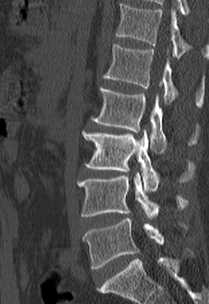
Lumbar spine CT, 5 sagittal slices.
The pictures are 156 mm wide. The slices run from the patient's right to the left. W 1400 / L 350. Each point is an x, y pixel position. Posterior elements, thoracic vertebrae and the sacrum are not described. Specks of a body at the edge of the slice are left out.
Image 1, 12 mm right of the midline: L1 body at (131, 65); L2 body at (120, 110); L3 body at (113, 152); L4 body at (102, 196); L5 body at (105, 244).
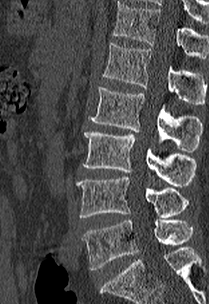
Image 2, 6 mm right of the midline: L1 body at (127, 64); L2 body at (115, 108); L3 body at (105, 151); L4 body at (98, 196); L5 body at (106, 244).
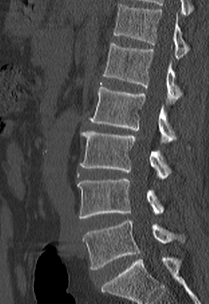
Image 3, near the midline: L1 body at (129, 64); L2 body at (114, 108); L3 body at (103, 150); L4 body at (108, 196); L5 body at (103, 245).
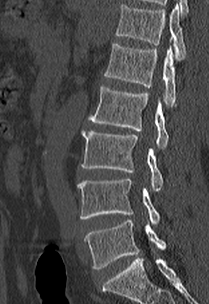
Image 4, 6 mm left of the midline: L1 body at (131, 64); L2 body at (116, 108); L3 body at (103, 150); L4 body at (97, 197); L5 body at (105, 245).
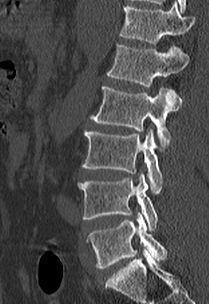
Image 5, 12 mm left of the midline: L1 body at (139, 65); L2 body at (119, 108); L3 body at (105, 151); L4 body at (101, 198); L5 body at (112, 244).
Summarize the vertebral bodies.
- Trabecular attenuation: 190 HU at L1, 190 HU at L2, 180 HU at L3, 180 HU at L4 and 190 HU at L5.
- The angle between the upper endplate of L1 and the lower endplate of L5 is about 25°.
- Inside its endplates, L4 is about 26 mm high at the front, 21 mm centrally and 24 mm at the back.
- Heights of L1 within the cortex: about 24 mm anterior, 22 mm central, 26 mm posterior.